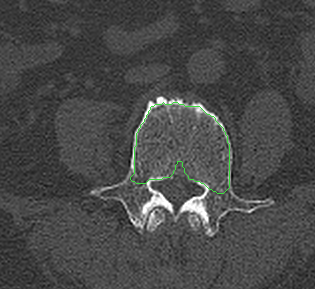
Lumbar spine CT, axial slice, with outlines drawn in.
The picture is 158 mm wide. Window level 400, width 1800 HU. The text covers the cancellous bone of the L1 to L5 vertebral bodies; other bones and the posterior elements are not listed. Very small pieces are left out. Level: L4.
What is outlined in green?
The cancellous bone of the L4 body. The cancellous bone of L4 measures about 130 HU.